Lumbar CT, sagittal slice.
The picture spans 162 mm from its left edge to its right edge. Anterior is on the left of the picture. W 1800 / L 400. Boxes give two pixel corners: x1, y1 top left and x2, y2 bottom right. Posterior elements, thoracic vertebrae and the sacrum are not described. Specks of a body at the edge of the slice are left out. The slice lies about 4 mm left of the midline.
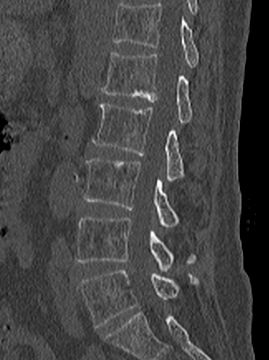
Lumbar vertebral bodies on this slice: L1, L2, L3, L4 and L5. The cancellous bone measures about 80 HU at L1, 70 HU at L2, 50 HU at L3, 40 HU at L4 and 80 HU at L5. Lordosis from the top of L1 to the bottom of L5 measures about 30°.
{"L1 body": "box x1=106 y1=54 x2=156 y2=96", "L2 body": "box x1=95 y1=106 x2=149 y2=152", "L3 body": "box x1=86 y1=159 x2=137 y2=207", "L4 body": "box x1=78 y1=218 x2=129 y2=262", "L5 body": "box x1=81 y1=272 x2=134 y2=325"}